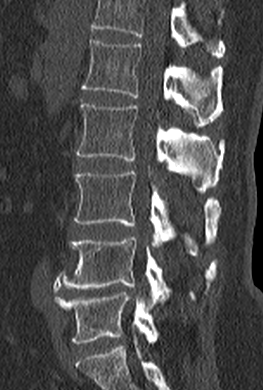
CT of the lumbar spine, sagittal slice.
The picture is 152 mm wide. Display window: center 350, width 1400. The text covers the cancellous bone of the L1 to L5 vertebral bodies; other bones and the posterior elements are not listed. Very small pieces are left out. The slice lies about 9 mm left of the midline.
The slice cuts through L1, L2, L3, L4 and L5. The cancellous bone measures about 120 HU at L1, 120 HU at L2, 80 HU at L3, 70 HU at L4 and 140 HU at L5.